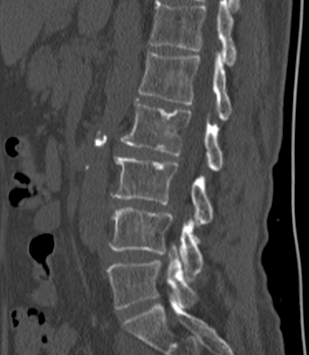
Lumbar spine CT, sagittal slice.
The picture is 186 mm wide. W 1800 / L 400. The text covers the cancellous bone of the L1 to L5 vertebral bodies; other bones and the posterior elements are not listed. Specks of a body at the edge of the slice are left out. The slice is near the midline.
Lumbar vertebral bodies on this slice: L1, L2, L3, L4 and L5. The cancellous bone measures about 130 HU at L1, 130 HU at L2, 110 HU at L3, 160 HU at L4 and 110 HU at L5. The angle between the upper endplate of L1 and the lower endplate of L5 is about 20°.